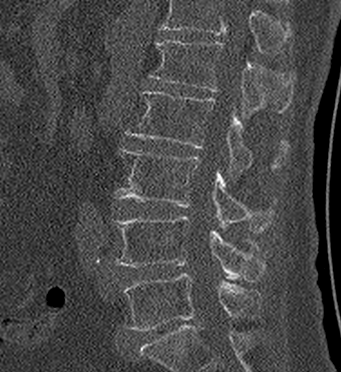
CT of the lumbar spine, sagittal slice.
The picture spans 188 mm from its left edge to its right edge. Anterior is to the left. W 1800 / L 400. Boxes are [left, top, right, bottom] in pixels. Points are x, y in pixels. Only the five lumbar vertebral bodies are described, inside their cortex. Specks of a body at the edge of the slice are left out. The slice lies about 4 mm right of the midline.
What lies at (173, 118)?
The L2 vertebral body.
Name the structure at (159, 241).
The L4 vertebral body.
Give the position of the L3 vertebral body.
Box [119, 152, 197, 206].
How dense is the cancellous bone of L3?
The cancellous bone of L3 measures about 60 HU.
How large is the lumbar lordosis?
The angle between the upper endplate of L1 and the lower endplate of L5 is about 20°.